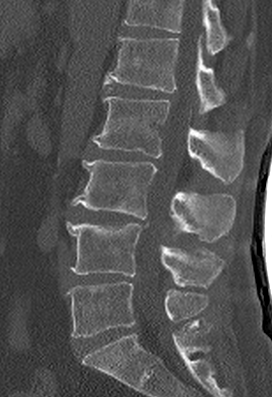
Lumbar CT, sagittal slice.
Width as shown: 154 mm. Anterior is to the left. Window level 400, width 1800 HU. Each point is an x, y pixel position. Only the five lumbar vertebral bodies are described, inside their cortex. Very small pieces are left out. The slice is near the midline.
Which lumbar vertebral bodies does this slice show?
L1, L2, L3, L4 and L5.
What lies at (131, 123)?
The body of L2.
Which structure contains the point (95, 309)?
The body of L5.
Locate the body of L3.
(114, 186).
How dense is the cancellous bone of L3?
Trabecular attenuation at L3 is about 130 HU.